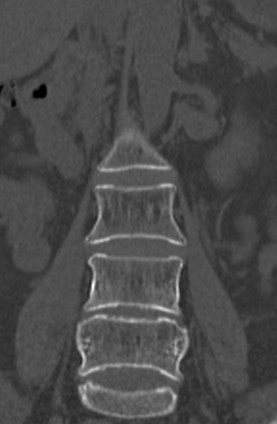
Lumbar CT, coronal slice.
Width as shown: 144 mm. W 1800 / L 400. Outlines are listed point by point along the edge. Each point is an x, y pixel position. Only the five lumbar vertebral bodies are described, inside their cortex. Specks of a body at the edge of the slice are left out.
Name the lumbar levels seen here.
L2, L3, L4 and L5.
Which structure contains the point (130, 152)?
The L2 vertebral body.
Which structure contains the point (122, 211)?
The L3 vertebral body.
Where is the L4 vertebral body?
Outline 99,256 178,260 175,310 121,301 90,305 97,283 93,258.
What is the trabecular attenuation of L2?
The cancellous bone of L2 measures about 60 HU.